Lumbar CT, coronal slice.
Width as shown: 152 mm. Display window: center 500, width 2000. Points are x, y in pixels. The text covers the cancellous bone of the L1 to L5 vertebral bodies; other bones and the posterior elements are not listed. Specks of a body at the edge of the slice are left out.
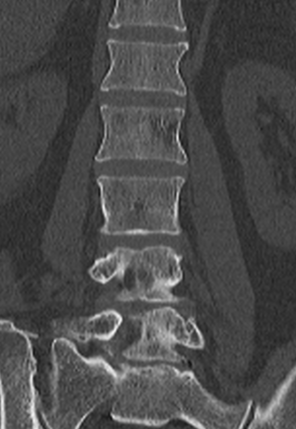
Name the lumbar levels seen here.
L1, L2, L3, L4 and L5.
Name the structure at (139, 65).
The L1 vertebral body.
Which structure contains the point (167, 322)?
The L5 vertebral body.
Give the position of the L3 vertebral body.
(159, 194).
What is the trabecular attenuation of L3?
Trabecular attenuation at L3 is about 190 HU.